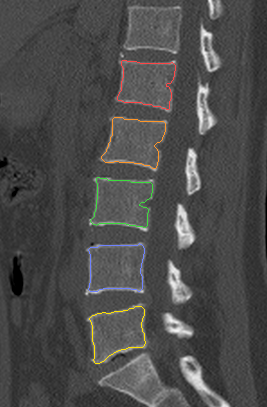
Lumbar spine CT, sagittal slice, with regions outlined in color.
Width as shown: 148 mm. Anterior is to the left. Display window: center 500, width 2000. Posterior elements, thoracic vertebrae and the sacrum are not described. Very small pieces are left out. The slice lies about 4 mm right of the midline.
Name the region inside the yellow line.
The cancellous bone of the L5 vertebral body. The cancellous bone of L5 measures about 230 HU.
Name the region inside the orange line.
The cancellous bone of the L2 vertebral body.
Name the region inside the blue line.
The cancellous bone of the L4 vertebral body.
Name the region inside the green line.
The L3 vertebral body. The cancellous bone of L3 measures about 200 HU.
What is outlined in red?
The cancellous bone of the L1 vertebral body. Trabecular attenuation at L1 is about 220 HU.